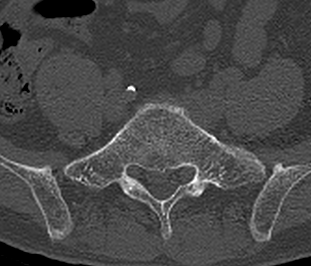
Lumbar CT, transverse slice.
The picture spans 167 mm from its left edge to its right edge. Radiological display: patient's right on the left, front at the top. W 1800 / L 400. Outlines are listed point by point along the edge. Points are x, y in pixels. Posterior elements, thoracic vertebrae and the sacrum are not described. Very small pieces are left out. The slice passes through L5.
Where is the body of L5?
Outline (155, 105) (180, 111) (211, 137) (208, 159) (202, 165) (182, 163) (158, 169) (135, 161) (117, 163) (111, 145) (143, 111).
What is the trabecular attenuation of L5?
Trabecular attenuation at L5 is about 150 HU.